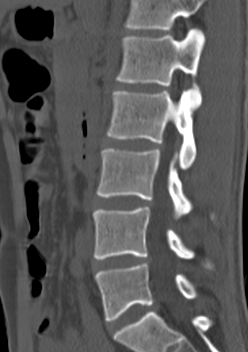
Lumbar spine CT, sagittal slice.
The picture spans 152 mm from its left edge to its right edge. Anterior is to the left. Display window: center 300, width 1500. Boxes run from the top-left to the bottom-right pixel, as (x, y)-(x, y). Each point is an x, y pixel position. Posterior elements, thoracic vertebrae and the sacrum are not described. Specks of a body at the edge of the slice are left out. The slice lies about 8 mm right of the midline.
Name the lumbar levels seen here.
L1, L2, L3, L4 and L5.
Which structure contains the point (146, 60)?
The L1 vertebral body.
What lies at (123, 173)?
The L3 vertebral body.
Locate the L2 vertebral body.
Box (109, 94)-(167, 139).
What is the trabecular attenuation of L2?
The cancellous bone of L2 measures about 220 HU.